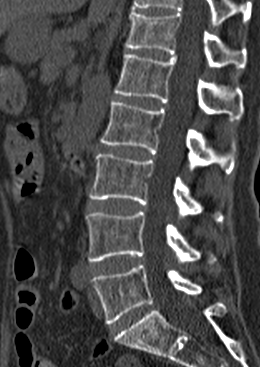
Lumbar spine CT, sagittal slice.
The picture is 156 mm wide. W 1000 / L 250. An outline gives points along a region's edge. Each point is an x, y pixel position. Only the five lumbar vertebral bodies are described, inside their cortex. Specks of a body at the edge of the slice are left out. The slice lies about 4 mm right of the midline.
- Lumbar vertebral bodies on this slice: L1, L2, L3, L4 and L5.
- Lordosis from the top of L1 to the bottom of L5 measures about 35°.
- Heights of L5 within the cortex: about 27 mm anterior, 20 mm central, 21 mm posterior.
L1 body: outline (127, 56) (158, 63) (171, 63) (164, 99) (155, 95) (134, 95) (118, 91).
The L2 body is at outline (114, 103) (151, 114) (161, 113) (161, 123) (155, 130) (154, 150) (132, 143) (103, 141) (113, 119).
Position of the L3 body: outline (100, 155) (137, 164) (151, 164) (150, 173) (145, 179) (144, 201) (131, 196) (114, 194) (107, 194) (101, 198) (90, 196) (98, 181).
Position of the L4 body: outline (97, 214) (121, 219) (141, 216) (143, 220) (138, 234) (141, 251) (139, 253) (123, 251) (91, 259) (91, 227) (88, 218).
Position of the L5 body: outline (137, 269) (143, 270) (149, 303) (131, 306) (108, 321) (106, 307) (94, 280) (99, 277) (130, 274).